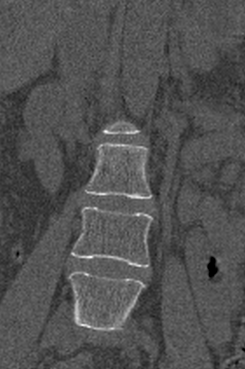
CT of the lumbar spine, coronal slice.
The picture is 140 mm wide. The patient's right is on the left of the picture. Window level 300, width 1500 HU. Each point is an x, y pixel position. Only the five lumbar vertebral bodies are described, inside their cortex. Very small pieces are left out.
Findings: The slice cuts through L2, L3, L4 and L5. The cancellous bone measures about 130 HU at L3, 100 HU at L4 and 130 HU at L5.
Position of the L2 vertebral body: (119, 128).
Position of the L3 vertebral body: (120, 170).
The L4 vertebral body is at (116, 234).
Position of the L5 vertebral body: (102, 302).